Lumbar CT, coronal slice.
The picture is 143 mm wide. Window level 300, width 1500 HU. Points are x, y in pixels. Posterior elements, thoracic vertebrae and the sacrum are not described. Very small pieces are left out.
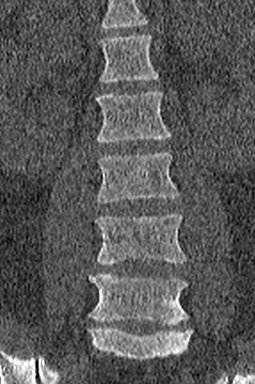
The slice cuts through L1, L2, L3, L4 and L5. Trabecular attenuation: 210 HU at L1, 200 HU at L2, 230 HU at L3, 220 HU at L4 and 260 HU at L5.
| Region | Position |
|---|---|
| L1 body | (127, 57) |
| L2 body | (130, 117) |
| L3 body | (126, 177) |
| L4 body | (149, 236) |
| L5 body | (152, 297) |